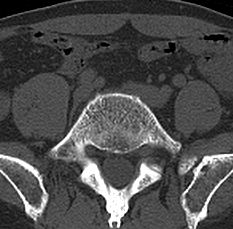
Lumbar CT, 5 transverse slices.
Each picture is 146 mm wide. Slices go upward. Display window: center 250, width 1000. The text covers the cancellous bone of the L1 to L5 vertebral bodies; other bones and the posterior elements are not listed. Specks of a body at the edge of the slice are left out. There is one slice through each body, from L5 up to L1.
Image 1, axial: L5, about 180 HU.
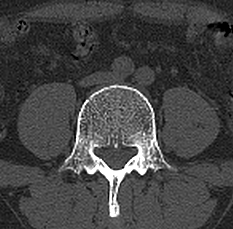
Image 2, axial: L4, about 150 HU.
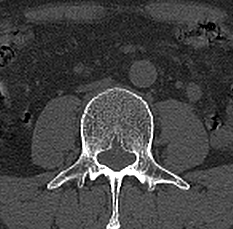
Image 3, axial: L3, about 130 HU.
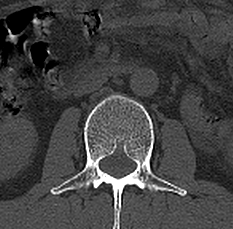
Image 4, axial: L2, about 140 HU.
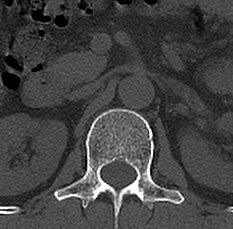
Image 5, axial: L1, about 140 HU.
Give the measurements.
Summary: The cancellous bone measures about 140 HU at L1, 140 HU at L2, 130 HU at L3, 140 HU at L4 and 160 HU at L5.